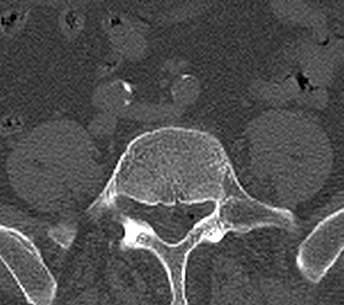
CT of the lumbar spine, transverse slice.
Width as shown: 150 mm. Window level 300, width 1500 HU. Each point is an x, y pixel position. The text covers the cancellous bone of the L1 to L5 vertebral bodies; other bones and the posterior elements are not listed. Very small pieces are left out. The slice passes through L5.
The slice cuts through the L5 vertebral body. Cross-sectional area of the cancellous bone of L5: about 13.5 cm².
Position of the body of L5: (171, 165).